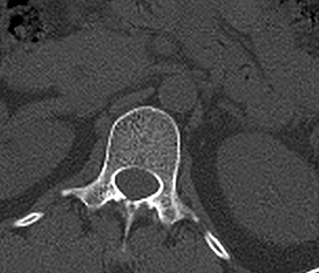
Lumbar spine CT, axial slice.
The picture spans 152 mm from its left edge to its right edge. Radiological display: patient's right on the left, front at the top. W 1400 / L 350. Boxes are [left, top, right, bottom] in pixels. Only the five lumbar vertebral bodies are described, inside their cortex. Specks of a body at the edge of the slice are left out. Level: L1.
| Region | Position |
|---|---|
| L1 vertebral body | box [106, 108, 178, 183] |
The L1 vertebral body is shown. It measures about 34 mm across and 36 mm from front to back on this slice. Mean attenuation inside L1: about 190 HU.